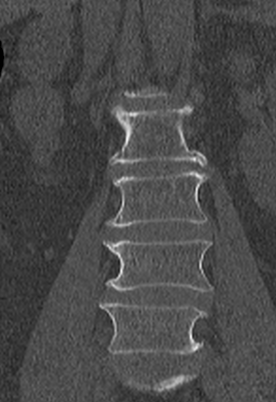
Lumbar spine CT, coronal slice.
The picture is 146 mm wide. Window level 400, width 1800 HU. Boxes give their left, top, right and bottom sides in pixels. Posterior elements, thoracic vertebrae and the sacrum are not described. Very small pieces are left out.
Findings: The slice shows the L1, L2, L3, L4 and L5 vertebral bodies. Trabecular attenuation: 60 HU at L2, 100 HU at L3, 100 HU at L4 and 100 HU at L5.
The L1 body is at box left=139, top=90, right=159, bottom=97.
L2 body: box left=112, top=111, right=196, bottom=162.
L3 body: box left=112, top=175, right=204, bottom=226.
L4 body: box left=109, top=241, right=209, bottom=290.
Position of the L5 body: box left=104, top=304, right=204, bottom=353.